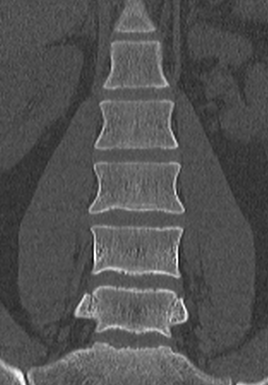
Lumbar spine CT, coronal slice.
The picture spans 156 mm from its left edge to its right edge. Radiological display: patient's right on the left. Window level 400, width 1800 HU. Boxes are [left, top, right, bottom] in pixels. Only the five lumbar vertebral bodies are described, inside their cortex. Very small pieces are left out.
The slice shows the L1, L2, L3, L4 and L5 vertebral bodies. The cancellous bone measures about 180 HU at L1, 200 HU at L2, 200 HU at L3, 220 HU at L4 and 180 HU at L5.
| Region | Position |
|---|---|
| L1 body | box [107, 43, 165, 87] |
| L2 body | box [97, 102, 175, 147] |
| L3 body | box [91, 164, 181, 212] |
| L4 body | box [93, 228, 180, 274] |
| L5 body | box [93, 288, 178, 327] |